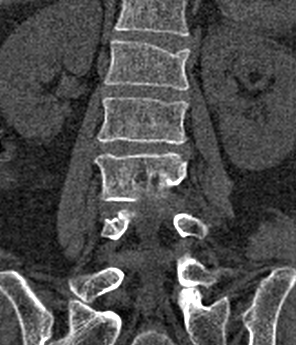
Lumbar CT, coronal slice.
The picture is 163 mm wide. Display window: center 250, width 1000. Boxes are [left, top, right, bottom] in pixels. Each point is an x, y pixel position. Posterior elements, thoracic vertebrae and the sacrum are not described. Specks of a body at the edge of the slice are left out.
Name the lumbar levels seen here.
L1, L2, L3 and L4.
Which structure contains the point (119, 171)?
The L3 vertebral body.
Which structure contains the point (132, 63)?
The L1 vertebral body.
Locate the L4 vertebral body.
Box [109, 219, 123, 230].
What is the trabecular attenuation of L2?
The cancellous bone of L2 measures about 140 HU.